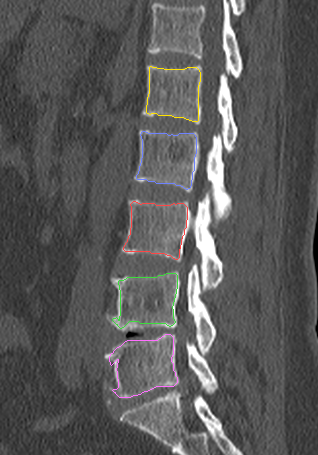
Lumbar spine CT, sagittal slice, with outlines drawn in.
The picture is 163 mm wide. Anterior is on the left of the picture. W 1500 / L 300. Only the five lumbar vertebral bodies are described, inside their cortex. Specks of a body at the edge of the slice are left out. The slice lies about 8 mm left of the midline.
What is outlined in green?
The body of L4. Trabecular attenuation at L4 is about 120 HU.
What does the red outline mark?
The body of L3. Trabecular attenuation at L3 is about 180 HU.
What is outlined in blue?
The cancellous bone of the body of L2. The cancellous bone of L2 measures about 140 HU.
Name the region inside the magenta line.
The body of L5.
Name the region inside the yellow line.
The cancellous bone of the body of L1.